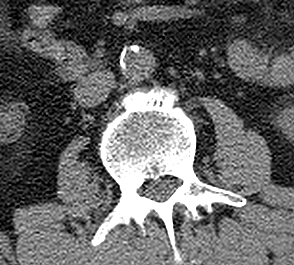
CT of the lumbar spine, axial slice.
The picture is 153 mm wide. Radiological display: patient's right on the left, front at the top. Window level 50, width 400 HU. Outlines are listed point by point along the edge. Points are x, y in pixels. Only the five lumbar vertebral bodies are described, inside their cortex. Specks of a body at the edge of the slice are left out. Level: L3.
The L3 vertebral body is shown. Here it is about 46 mm across and 41 mm from front to back.
Position of the L3 body: outline (135, 109) (168, 110) (186, 121) (192, 137) (187, 176) (161, 172) (128, 188) (111, 173) (103, 154) (107, 136).